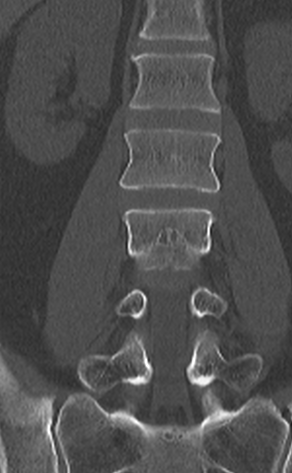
CT of the lumbar spine, coronal slice.
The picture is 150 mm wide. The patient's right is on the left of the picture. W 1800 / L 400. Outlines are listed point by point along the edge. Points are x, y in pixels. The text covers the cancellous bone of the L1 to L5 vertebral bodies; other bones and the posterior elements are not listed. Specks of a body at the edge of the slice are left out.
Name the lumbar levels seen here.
L1, L2 and L3.
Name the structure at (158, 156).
The L2 body.
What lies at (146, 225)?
The L3 body.
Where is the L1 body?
Outline 148,55 209,56 209,88 219,109 132,106 142,81 138,58.
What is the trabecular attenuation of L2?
Mean attenuation inside L2: about 140 HU.